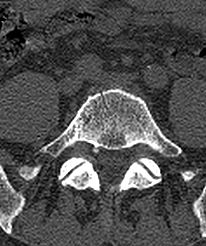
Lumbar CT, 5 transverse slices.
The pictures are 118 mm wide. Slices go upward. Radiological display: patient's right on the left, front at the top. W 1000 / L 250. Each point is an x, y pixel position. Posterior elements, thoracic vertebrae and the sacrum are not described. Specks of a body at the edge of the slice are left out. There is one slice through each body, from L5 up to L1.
Image 1, axial: body of L5 at (114, 119).
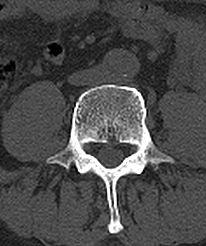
Image 2, axial: body of L4 at (103, 111).
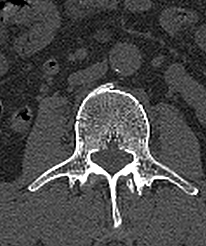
Image 3, axial: body of L3 at (105, 111).
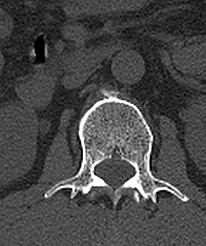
Image 4, axial: body of L2 at (112, 126).
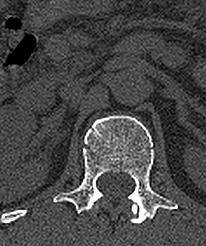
Image 5, axial: body of L1 at (118, 143).
- Trabecular attenuation: 170 HU at L1, 170 HU at L2, 170 HU at L3, 180 HU at L4 and 210 HU at L5.